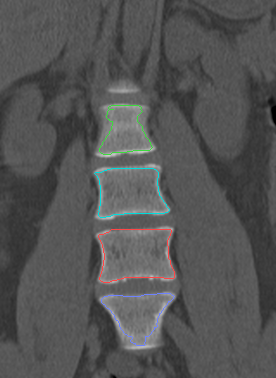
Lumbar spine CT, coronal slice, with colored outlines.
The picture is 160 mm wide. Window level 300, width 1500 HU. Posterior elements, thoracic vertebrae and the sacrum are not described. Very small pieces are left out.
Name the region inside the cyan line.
The cancellous bone of the L3 vertebral body.
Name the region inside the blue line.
The cancellous bone of the L5 vertebral body.
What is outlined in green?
The L2 vertebral body.
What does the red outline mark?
The L4 vertebral body. The cancellous bone of L4 measures about 180 HU.